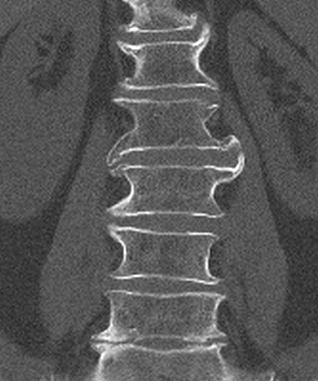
CT of the lumbar spine, coronal slice.
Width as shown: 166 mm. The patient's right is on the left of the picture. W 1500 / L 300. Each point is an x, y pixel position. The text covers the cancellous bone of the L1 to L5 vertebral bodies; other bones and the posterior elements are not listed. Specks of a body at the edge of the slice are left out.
Position of the L1 body: (164, 64).
The L2 body is at (176, 123).
Position of the L3 body: (174, 189).
L4 body: (177, 255).
The L5 body is at (186, 316).
The slice cuts through L1, L2, L3, L4 and L5. Trabecular attenuation: 60 HU at L1, 60 HU at L2, 90 HU at L3, 90 HU at L4 and 100 HU at L5.